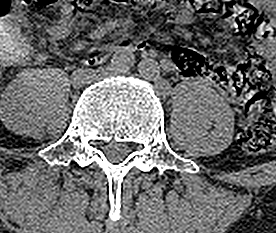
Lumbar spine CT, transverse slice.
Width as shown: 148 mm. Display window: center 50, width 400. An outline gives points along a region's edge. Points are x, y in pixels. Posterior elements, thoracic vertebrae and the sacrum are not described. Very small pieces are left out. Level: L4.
Findings: The L4 vertebral body is shown. Cross-sectional area of the cancellous bone of L4: about 13.0 cm². Trabecular attenuation at L4 is about 160 HU.
The L4 vertebral body is at outline (109, 80) (140, 83) (156, 97) (165, 132) (156, 146) (135, 139) (78, 139) (71, 135) (83, 95).